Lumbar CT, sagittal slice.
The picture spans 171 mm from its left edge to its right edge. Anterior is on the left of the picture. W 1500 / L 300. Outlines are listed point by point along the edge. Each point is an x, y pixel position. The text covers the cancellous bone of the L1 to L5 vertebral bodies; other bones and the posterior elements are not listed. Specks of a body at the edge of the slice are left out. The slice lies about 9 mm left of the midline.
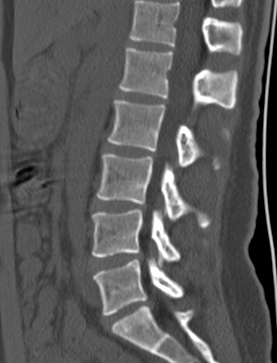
The slice cuts through L1, L2, L3, L4 and L5.
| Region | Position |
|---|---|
| L1 body | outline (130, 50) (171, 56) (170, 67) (165, 75) (166, 95) (122, 87) (126, 78) |
| L2 body | outline (119, 103) (130, 106) (163, 107) (154, 149) (109, 139) (116, 128) |
| L3 body | outline (106, 157) (150, 160) (143, 202) (136, 199) (110, 199) (99, 195) (104, 181) |
| L4 body | outline (133, 212) (140, 213) (136, 233) (137, 249) (135, 251) (119, 249) (117, 252) (96, 254) (97, 223) (94, 217) (128, 215) |
| L5 body | outline (133, 263) (137, 264) (139, 271) (137, 274) (144, 299) (142, 301) (129, 301) (111, 312) (106, 312) (103, 292) (96, 276) (104, 271) (131, 267) |